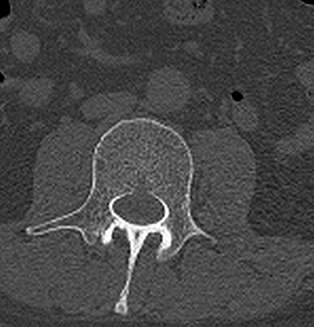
Lumbar spine CT, axial slice.
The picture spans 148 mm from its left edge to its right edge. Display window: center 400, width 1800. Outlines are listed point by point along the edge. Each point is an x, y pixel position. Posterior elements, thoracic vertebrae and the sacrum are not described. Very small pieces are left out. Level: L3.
Findings: The L3 vertebral body is shown. Cross-sectional area of the cancellous bone of L3: about 13.9 cm². The cancellous bone of L3 measures about 140 HU.
L3 body: outline 125,122 151,122 172,131 186,146 191,166 186,207 169,209 147,190 145,179 137,179 130,192 109,203 93,200 97,148.